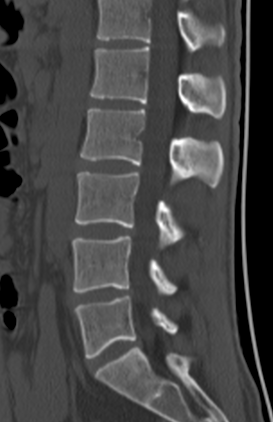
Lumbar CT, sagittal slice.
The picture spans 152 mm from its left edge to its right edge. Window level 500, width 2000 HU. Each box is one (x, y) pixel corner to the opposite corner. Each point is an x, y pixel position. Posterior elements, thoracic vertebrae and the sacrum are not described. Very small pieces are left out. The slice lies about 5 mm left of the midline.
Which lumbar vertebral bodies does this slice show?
L1, L2, L3, L4 and L5.
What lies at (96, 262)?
The body of L4.
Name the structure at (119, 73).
The body of L1.
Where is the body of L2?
Box (82, 111) to (143, 161).
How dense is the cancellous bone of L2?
The cancellous bone of L2 measures about 240 HU.
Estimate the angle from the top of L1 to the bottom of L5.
Lordosis from the top of L1 to the bottom of L5 measures about 35°.